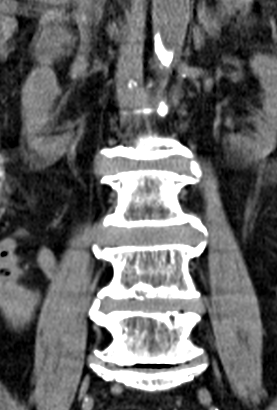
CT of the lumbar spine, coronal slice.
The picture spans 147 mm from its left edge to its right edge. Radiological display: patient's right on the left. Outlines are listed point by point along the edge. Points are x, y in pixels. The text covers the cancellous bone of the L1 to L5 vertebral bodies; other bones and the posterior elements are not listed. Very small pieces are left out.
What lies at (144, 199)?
The L3 vertebral body.
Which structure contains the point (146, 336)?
The L5 vertebral body.
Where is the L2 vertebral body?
Outline 152,144 167,144 173,148 170,152 152,156 139,156 131,153 134,148 138,150 142,147 147,147.